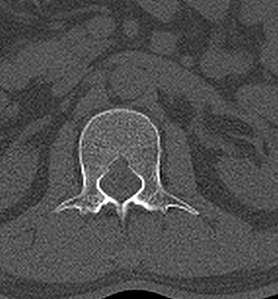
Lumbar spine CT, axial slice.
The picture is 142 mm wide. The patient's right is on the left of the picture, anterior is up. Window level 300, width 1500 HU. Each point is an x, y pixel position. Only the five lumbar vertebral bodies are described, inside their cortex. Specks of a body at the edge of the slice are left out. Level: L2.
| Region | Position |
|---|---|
| body of L2 | (107, 136) |
The L2 vertebral body is shown. It measures about 39 mm across and 36 mm from front to back on this slice. Trabecular attenuation at L2 is about 130 HU.